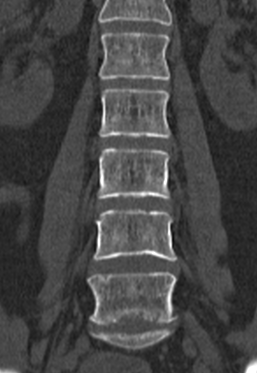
CT of the lumbar spine, coronal slice.
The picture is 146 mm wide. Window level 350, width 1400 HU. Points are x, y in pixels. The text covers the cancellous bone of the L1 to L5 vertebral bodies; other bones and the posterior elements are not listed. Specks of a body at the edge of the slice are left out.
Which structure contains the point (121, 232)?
The body of L4.
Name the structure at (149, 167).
The body of L3.
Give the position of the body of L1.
(127, 54).
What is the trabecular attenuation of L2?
The cancellous bone of L2 measures about 200 HU.